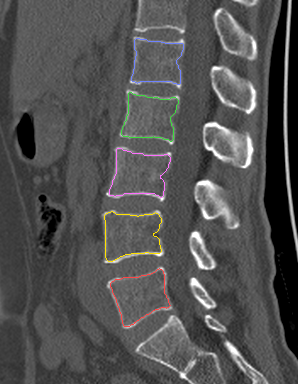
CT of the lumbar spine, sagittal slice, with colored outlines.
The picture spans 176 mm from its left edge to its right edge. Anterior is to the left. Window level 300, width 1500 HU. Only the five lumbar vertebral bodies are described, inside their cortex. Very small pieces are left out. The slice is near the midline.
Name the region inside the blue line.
The cancellous bone of the body of L1. The cancellous bone of L1 measures about 100 HU.
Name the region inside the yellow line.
The body of L4. Mean attenuation inside L4: about 100 HU.
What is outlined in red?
The body of L5.
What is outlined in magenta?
The body of L3.
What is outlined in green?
The body of L2.